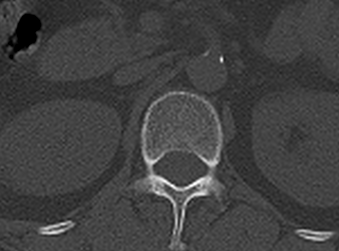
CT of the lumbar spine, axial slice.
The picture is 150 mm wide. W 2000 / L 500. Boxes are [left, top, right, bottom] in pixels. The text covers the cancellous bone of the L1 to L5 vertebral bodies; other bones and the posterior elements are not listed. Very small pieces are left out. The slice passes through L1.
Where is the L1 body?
Box [145, 94, 219, 161].
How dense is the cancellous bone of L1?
Mean attenuation inside L1: about 150 HU.